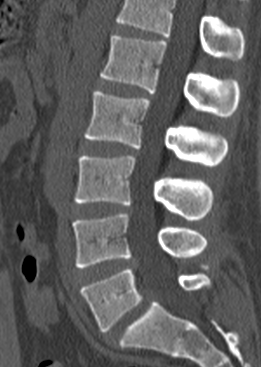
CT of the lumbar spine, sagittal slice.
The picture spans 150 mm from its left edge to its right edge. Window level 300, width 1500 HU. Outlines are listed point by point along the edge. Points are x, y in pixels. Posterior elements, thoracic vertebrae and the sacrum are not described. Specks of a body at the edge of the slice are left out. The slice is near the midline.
Lumbar vertebral bodies on this slice: L1, L2, L3, L4 and L5. Trabecular attenuation: 280 HU at L1, 280 HU at L2, 280 HU at L3, 250 HU at L4 and 310 HU at L5. Lordosis from the top of L1 to the bottom of L5 measures about 40°.
The body of L1 is at outline 115,38 124,41 163,43 160,60 148,65 156,69 152,90 139,83 110,80 103,76 113,55.
Position of the body of L2: outline 96,97 119,97 126,100 143,100 146,103 141,119 127,123 139,131 138,146 127,141 98,141 87,137 95,117.
Body of L3: outline 85,157 133,160 130,173 124,175 127,181 127,202 77,200 82,176 80,162.
Body of L4: outline 117,216 125,217 123,232 107,233 109,236 106,238 109,241 124,241 127,256 104,257 79,266 76,223 80,220 106,220.
Position of the body of L5: outline 121,273 131,276 130,282 137,298 135,304 102,328 83,290 86,286 101,283.